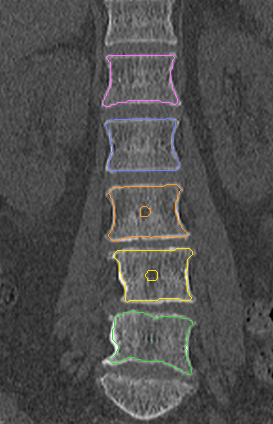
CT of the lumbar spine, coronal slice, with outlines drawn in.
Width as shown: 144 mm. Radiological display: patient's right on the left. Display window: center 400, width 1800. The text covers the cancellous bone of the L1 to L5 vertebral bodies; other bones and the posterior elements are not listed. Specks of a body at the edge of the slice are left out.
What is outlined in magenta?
The cancellous bone of the body of L1.
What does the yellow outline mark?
The cancellous bone of the body of L4.
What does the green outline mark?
The cancellous bone of the body of L5. Trabecular attenuation at L5 is about 220 HU.
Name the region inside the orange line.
The body of L3.
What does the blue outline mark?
The cancellous bone of the body of L2.